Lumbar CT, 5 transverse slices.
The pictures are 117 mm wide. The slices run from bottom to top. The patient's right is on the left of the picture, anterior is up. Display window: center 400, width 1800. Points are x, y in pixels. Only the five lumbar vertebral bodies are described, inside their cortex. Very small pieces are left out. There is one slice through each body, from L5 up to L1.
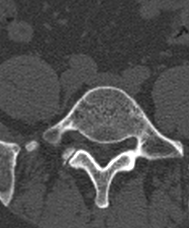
Image 1, axial: L5 vertebral body at (106, 114).
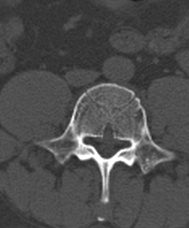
Image 2, axial: L4 vertebral body at (113, 107).
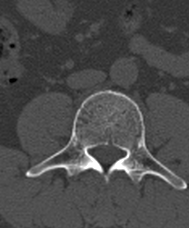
Image 3, axial: L3 vertebral body at (105, 117).
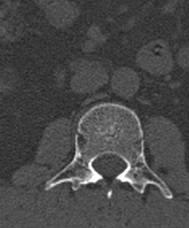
Image 4, axial: L2 vertebral body at (107, 128).
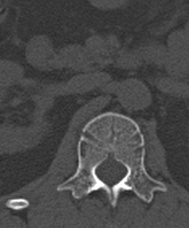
Image 5, axial: L1 vertebral body at (118, 135).
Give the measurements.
Summary: Trabecular attenuation: 160 HU at L1, 160 HU at L2, 150 HU at L3, 160 HU at L4 and 150 HU at L5.